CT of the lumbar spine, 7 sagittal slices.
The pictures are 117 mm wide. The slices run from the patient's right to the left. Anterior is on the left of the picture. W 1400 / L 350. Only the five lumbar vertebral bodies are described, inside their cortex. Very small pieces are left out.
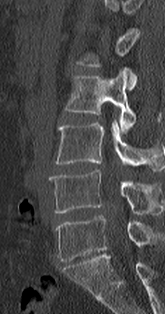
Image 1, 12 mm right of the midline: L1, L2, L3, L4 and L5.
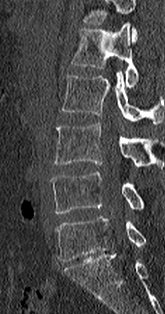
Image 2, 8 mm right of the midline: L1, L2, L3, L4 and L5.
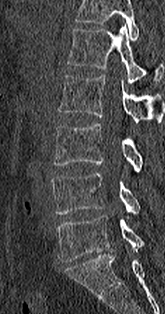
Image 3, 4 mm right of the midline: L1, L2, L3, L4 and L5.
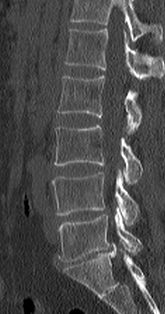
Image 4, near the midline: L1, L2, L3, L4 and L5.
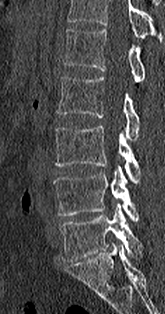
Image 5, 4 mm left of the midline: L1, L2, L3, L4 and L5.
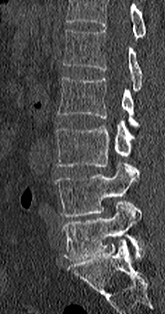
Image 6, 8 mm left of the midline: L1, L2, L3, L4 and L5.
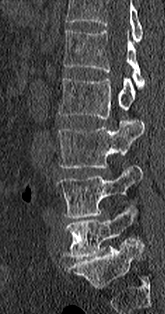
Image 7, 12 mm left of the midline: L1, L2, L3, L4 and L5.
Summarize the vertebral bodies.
The cancellous bone measures about 100 HU at L1, 90 HU at L2, 90 HU at L3, 100 HU at L4 and 110 HU at L5. The angle between the upper endplate of L1 and the lower endplate of L5 is about 20°. Inside its endplates, L5 is about 26 mm high at the front, 20 mm centrally and 22 mm at the back. Inside its endplates, L3 is about 27 mm high at the front, 22 mm centrally and 25 mm at the back.